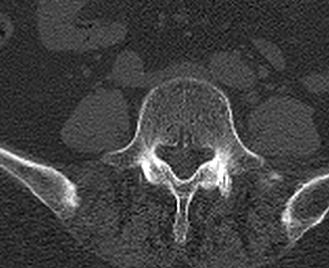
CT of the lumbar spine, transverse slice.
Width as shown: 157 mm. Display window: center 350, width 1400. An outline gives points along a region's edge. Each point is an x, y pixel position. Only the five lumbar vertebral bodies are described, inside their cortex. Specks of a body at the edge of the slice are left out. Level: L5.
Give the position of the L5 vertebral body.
Outline (177, 80) (205, 83) (222, 95) (238, 141) (235, 148) (137, 142) (150, 95).
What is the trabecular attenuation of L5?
Trabecular attenuation at L5 is about 80 HU.